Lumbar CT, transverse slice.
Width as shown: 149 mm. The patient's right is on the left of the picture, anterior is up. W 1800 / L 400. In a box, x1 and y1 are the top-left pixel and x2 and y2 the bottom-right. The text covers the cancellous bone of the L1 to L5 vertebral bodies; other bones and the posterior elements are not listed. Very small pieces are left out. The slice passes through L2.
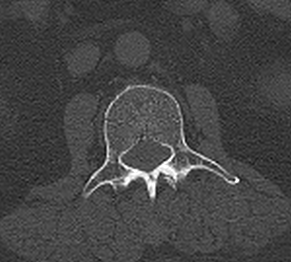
The slice cuts through the L2 vertebral body. Here it is about 40 mm across and 35 mm from front to back. The cancellous bone of L2 measures about 110 HU.
L2 body: box x1=107 y1=87 x2=184 y2=156.